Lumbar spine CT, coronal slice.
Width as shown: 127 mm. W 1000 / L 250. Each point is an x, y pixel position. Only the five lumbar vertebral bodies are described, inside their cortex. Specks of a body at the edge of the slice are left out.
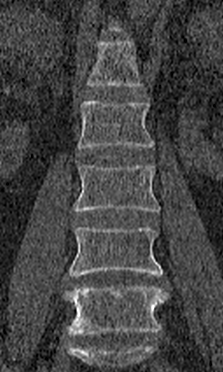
The slice shows the L1, L2, L3, L4 and L5 vertebral bodies.
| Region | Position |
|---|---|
| body of L1 | (115, 67) |
| body of L2 | (105, 125) |
| body of L3 | (103, 187) |
| body of L4 | (98, 249) |
| body of L5 | (99, 309) |